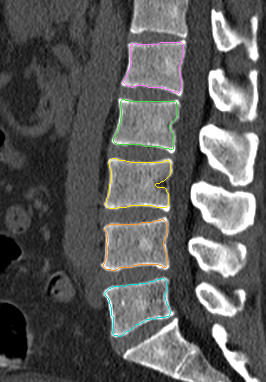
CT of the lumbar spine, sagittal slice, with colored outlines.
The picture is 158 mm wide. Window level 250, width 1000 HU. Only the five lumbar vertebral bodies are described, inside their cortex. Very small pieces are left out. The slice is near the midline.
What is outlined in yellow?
The cancellous bone of the L3 vertebral body. Trabecular attenuation at L3 is about 250 HU.
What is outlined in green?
The L2 vertebral body. The cancellous bone of L2 measures about 280 HU.
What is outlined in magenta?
The cancellous bone of the L1 vertebral body.
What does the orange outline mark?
The L4 vertebral body. Trabecular attenuation at L4 is about 250 HU.
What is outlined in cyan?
The cancellous bone of the L5 vertebral body. Mean attenuation inside L5: about 240 HU.